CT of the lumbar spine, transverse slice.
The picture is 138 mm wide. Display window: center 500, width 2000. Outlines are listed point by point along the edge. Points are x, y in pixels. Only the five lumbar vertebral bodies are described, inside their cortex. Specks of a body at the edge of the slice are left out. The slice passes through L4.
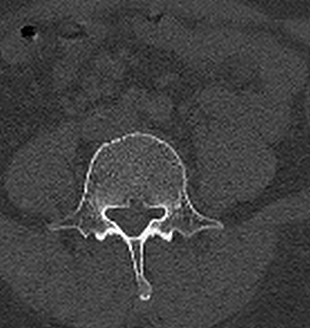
- The slice cuts through the L4 vertebral body.
- Here it is about 45 mm across and 34 mm from front to back.
- Trabecular attenuation at L4 is about 160 HU.
L4 body: outline 134,134 167,145 181,163 185,208 148,206 135,196 122,206 97,210 84,202 98,152.